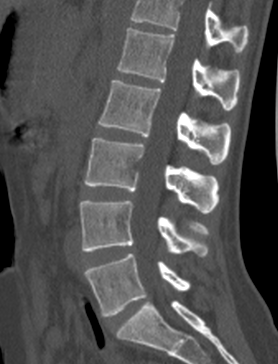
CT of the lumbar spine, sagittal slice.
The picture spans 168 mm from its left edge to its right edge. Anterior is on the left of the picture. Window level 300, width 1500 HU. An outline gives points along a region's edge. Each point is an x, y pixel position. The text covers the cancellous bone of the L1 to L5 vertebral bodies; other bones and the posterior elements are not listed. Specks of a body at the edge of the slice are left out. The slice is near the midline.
- Lumbar vertebral bodies on this slice: L1, L2, L3, L4 and L5.
- The cancellous bone measures about 210 HU at L1, 220 HU at L2, 220 HU at L3, 220 HU at L4 and 230 HU at L5.
- Lordosis from the top of L1 to the bottom of L5 measures about 40°.
Position of the L1 vertebral body: outline 128,33 173,36 166,55 163,79 155,79 137,71 120,69.
The L2 vertebral body is at outline 117,79 121,85 158,91 152,113 148,117 147,133 119,125 100,124 108,108 113,83.
Position of the L3 vertebral body: outline 94,140 142,146 135,169 134,188 114,183 87,183.
L4 vertebral body: outline 84,203 129,204 130,242 115,242 86,249 85,230 82,224.
L5 vertebral body: outline 131,257 143,295 133,297 112,315 104,315 100,299 87,272 122,262.